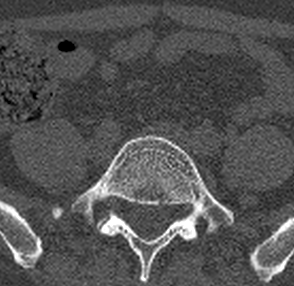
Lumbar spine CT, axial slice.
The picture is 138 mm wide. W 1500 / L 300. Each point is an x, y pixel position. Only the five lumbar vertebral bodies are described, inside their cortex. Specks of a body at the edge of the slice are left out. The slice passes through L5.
The slice cuts through the L5 vertebral body. Here it is about 47 mm across and 30 mm from front to back. Mean attenuation inside L5: about 240 HU.
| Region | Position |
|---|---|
| L5 body | (150, 170) |